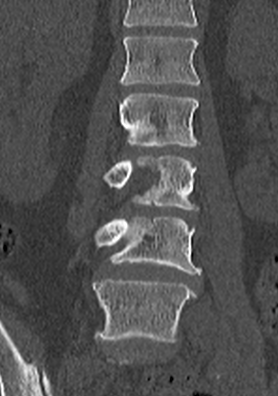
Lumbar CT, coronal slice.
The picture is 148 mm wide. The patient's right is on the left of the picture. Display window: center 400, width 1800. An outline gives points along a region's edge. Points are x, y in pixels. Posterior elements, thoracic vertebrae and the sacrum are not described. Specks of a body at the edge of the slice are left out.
- The slice cuts through L1, L2, L3, L4 and L5.
Position of the body of L1: outline 129,37 193,39 195,45 190,62 197,83 177,81 125,84 123,82 129,67, leaving out outline 155,58 161,58 163,61 160,64 154,64 153,60.
Position of the body of L2: outline 135,95 193,99 196,105 189,123 193,145 134,143 136,130 123,121 123,107, leaving out outline 153,113 162,117 161,124 156,128 143,128 141,123 145,121 147,115.
Body of L3: outline 164,159 184,161 191,172 189,190 182,195 186,207 160,206 158,204 160,194 168,185 166,172 162,166.
The body of L4 is at outline 157,219 174,219 184,226 188,234 188,260 194,272 164,261 117,259 137,241 156,241 157,238 146,232 154,226.
Position of the body of L5: outline 106,282 164,284 186,288 187,296 177,312 173,338 165,340 136,331 107,337 109,312 99,295 99,288.